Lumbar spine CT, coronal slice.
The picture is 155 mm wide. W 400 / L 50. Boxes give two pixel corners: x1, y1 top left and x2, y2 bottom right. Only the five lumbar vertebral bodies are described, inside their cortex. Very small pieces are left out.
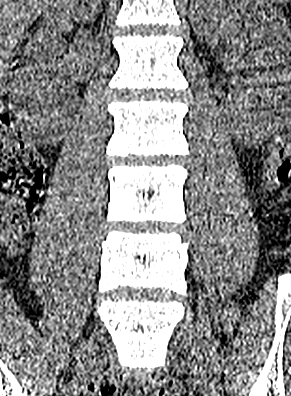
The slice shows the L1, L2, L3, L4 and L5 vertebral bodies.
Position of the L1 vertebral body: box x1=112 y1=37 x2=186 y2=88.
L2 vertebral body: box x1=109 y1=103 x2=186 y2=154.
The L3 vertebral body is at box x1=111 y1=167 x2=184 y2=222.
Position of the L4 vertebral body: box x1=101 y1=235 x2=186 y2=292.
The L5 vertebral body is at box x1=103 y1=303 x2=180 y2=365.